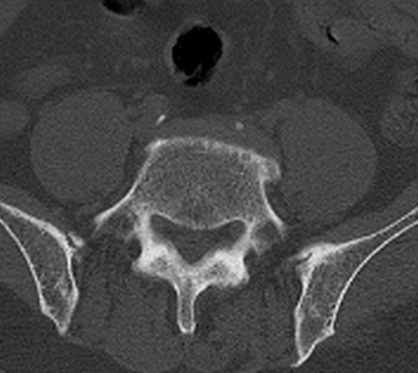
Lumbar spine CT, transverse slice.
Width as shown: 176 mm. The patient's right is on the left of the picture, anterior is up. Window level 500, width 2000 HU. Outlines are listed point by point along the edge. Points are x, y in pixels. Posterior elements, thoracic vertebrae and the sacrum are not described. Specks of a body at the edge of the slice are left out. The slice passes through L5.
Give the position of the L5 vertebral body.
Outline (175, 142) (214, 144) (260, 161) (268, 174) (260, 181) (267, 217) (195, 226) (156, 210) (135, 210) (134, 190) (151, 158) (160, 145).
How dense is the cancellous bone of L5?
Trabecular attenuation at L5 is about 170 HU.